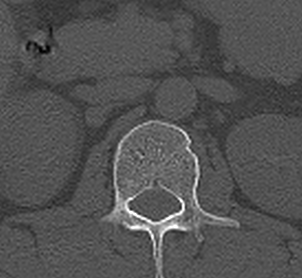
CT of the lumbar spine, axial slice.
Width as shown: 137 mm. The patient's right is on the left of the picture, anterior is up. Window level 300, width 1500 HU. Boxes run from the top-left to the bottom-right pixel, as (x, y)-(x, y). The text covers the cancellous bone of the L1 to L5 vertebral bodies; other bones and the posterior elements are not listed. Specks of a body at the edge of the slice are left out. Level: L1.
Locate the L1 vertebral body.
Box (116, 123)-(197, 202).
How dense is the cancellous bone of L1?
Mean attenuation inside L1: about 150 HU.